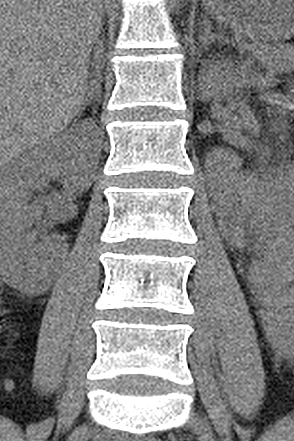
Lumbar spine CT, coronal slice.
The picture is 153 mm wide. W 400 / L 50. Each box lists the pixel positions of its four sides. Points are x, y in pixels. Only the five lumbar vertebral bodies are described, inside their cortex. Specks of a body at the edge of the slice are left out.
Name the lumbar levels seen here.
L1, L2, L3, L4 and L5.
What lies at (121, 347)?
The body of L5.
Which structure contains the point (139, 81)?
The body of L1.
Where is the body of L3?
Box left=105, top=191, right=193, bottom=241.
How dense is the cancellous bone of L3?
The cancellous bone of L3 measures about 180 HU.